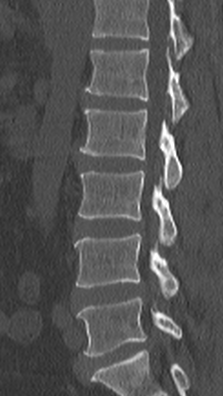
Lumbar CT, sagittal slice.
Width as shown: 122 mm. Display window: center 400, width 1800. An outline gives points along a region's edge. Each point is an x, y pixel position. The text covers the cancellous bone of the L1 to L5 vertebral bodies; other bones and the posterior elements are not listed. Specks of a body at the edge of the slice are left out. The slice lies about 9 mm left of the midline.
The slice cuts through L1, L2, L3, L4 and L5. The cancellous bone measures about 200 HU at L1, 180 HU at L2, 190 HU at L3, 180 HU at L4 and 160 HU at L5.
L1 body: outline (94, 50) (147, 51) (144, 72) (146, 98) (92, 94) (90, 88) (95, 77) (92, 57).
L2 body: outline (88, 111) (145, 111) (143, 158) (84, 152) (90, 137).
L3 body: outline (139, 172) (142, 173) (142, 182) (138, 196) (138, 220) (128, 216) (87, 218) (80, 214) (85, 201) (84, 175) (125, 176).
Position of the L4 body: outline (136, 235) (136, 281) (123, 279) (107, 284) (79, 285) (81, 251) (77, 247) (78, 242) (124, 240).
Position of the L5 body: outline (136, 298) (140, 301) (138, 323) (143, 339) (88, 356) (91, 337) (87, 322) (80, 316) (89, 307) (111, 307).